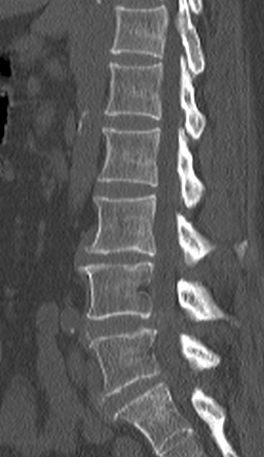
CT of the lumbar spine, sagittal slice.
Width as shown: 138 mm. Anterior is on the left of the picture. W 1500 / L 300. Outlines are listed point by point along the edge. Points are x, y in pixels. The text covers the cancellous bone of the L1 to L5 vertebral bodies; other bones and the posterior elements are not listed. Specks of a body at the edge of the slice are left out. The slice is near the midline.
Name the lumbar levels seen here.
L1, L2, L3, L4 and L5.
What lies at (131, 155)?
The L2 body.
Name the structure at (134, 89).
The L1 body.
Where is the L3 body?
Outline 97,197 112,202 152,198 153,208 148,225 152,251 133,248 92,252 101,230 101,211.
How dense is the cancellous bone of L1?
The cancellous bone of L1 measures about 180 HU.